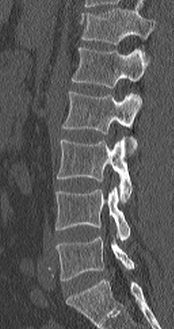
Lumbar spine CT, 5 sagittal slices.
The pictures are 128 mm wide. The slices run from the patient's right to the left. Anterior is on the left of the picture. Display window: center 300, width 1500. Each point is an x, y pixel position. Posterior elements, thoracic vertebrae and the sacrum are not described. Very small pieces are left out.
Image 1, 12 mm right of the midline: L1 vertebral body at (96, 68); L2 vertebral body at (87, 112); L3 vertebral body at (78, 160); L4 vertebral body at (73, 209); L5 vertebral body at (74, 257).
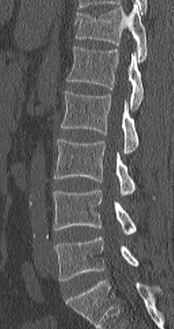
Image 2, 6 mm right of the midline: L1 vertebral body at (95, 67); L2 vertebral body at (84, 112); L3 vertebral body at (75, 159); L4 vertebral body at (71, 208); L5 vertebral body at (73, 257).
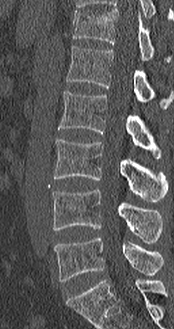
Image 3, near the midline: L1 vertebral body at (87, 65); L2 vertebral body at (81, 111); L3 vertebral body at (73, 159); L4 vertebral body at (69, 208); L5 vertebral body at (72, 258).
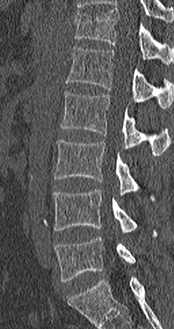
Image 4, 6 mm left of the midline: L1 vertebral body at (90, 66); L2 vertebral body at (82, 112); L3 vertebral body at (75, 159); L4 vertebral body at (82, 208); L5 vertebral body at (74, 258).
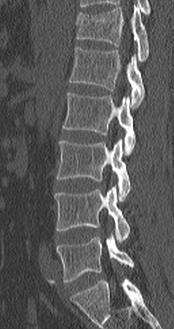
Image 5, 12 mm left of the midline: L1 vertebral body at (95, 68); L2 vertebral body at (85, 112); L3 vertebral body at (77, 160); L4 vertebral body at (74, 209); L5 vertebral body at (76, 257).
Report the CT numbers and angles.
The cancellous bone measures about 140 HU at L1, 130 HU at L2, 130 HU at L3, 130 HU at L4 and 140 HU at L5. The angle between the upper endplate of L1 and the lower endplate of L5 is about 20°. Heights of L1 within the cortex: about 26 mm anterior, 22 mm central, 25 mm posterior. Heights of L2 within the cortex: about 27 mm anterior, 24 mm central, 26 mm posterior.